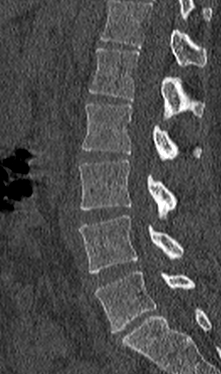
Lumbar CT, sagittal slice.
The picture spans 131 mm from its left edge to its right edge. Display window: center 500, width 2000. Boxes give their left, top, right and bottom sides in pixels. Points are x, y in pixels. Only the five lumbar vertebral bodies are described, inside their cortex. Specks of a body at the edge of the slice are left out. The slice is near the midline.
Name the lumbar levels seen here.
L1, L2, L3, L4 and L5.
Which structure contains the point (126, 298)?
The L5 vertebral body.
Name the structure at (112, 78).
The L1 vertebral body.
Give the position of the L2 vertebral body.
Box left=82, top=106, right=129, bottom=154.
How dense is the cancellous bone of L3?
The cancellous bone of L3 measures about 220 HU.